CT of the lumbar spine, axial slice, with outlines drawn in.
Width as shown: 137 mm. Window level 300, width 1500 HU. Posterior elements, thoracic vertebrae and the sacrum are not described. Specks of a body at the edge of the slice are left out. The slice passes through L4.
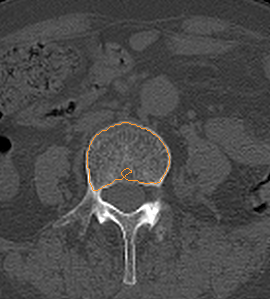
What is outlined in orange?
The L4 body. The cancellous bone of L4 measures about 90 HU.